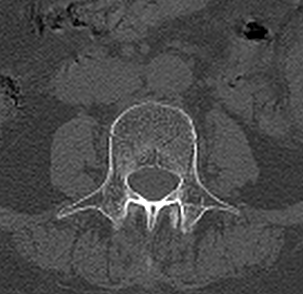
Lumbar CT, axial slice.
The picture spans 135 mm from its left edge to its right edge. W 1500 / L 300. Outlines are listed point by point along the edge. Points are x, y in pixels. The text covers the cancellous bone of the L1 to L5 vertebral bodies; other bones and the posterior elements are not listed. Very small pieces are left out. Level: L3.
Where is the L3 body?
Outline (149, 102) (178, 109) (190, 121) (195, 136) (193, 177) (184, 179) (179, 172) (153, 163) (141, 165) (122, 179) (114, 179) (111, 171) (114, 125) (128, 111).
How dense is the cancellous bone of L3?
Mean attenuation inside L3: about 80 HU.